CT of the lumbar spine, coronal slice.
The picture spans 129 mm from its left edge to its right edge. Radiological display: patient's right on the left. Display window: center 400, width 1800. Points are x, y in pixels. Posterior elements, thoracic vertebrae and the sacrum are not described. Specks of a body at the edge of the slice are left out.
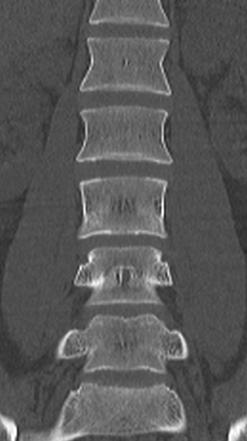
The L1 vertebral body is at (115, 63).
Position of the L2 vertebral body: (109, 134).
L3 vertebral body: (120, 205).
L4 vertebral body: (113, 287).
Position of the L5 vertebral body: (135, 343).
- The slice shows the L1, L2, L3, L4 and L5 vertebral bodies.
- The cancellous bone measures about 200 HU at L1, 210 HU at L2, 240 HU at L3, 220 HU at L4 and 220 HU at L5.